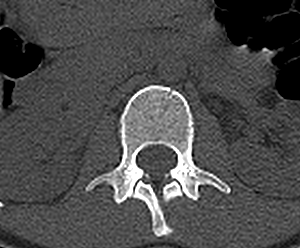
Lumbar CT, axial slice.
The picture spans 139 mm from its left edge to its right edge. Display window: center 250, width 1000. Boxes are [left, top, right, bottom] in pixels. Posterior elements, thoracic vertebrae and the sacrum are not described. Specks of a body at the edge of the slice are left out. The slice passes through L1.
- The L1 vertebral body is shown.
- The cancellous bone of L1 covers about 7.2 cm² here.
L1 body: box [124, 88, 190, 155].